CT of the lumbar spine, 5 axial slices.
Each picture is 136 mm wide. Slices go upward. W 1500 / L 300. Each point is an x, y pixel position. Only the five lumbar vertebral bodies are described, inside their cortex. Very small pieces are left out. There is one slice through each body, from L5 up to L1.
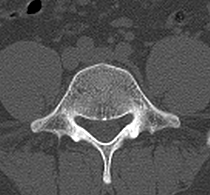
Image 1, axial: body of L5 at (101, 91).
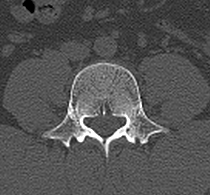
Image 2, axial: body of L4 at (115, 85).
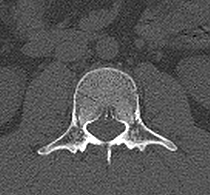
Image 3, axial: body of L3 at (111, 89).
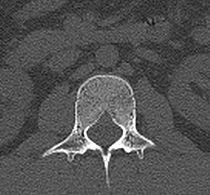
Image 4, axial: body of L2 at (100, 93).
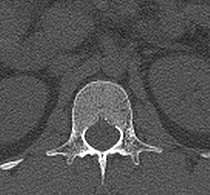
Image 5, axial: body of L1 at (97, 101).
Trabecular attenuation: 250 HU at L1, 250 HU at L2, 250 HU at L3, 240 HU at L4 and 240 HU at L5.